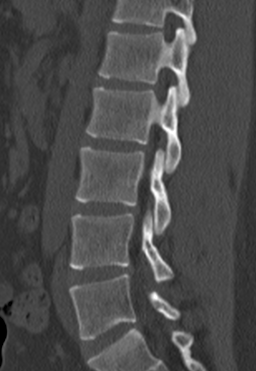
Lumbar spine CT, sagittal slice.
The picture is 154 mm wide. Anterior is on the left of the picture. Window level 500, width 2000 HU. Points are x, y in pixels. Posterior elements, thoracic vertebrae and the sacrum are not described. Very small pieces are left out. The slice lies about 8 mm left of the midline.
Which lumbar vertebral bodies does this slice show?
L1, L2, L3, L4 and L5.
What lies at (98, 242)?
The L4 vertebral body.
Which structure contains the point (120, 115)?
The L2 vertebral body.
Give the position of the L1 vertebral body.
(138, 56).
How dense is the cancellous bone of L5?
Mean attenuation inside L5: about 170 HU.